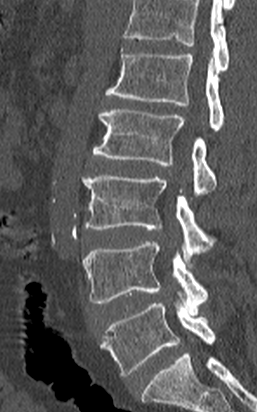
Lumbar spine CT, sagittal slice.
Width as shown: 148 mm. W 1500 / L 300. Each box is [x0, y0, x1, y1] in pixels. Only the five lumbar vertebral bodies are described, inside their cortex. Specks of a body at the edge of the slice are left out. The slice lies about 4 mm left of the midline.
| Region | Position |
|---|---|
| body of L1 | box [113, 55, 190, 106] |
| body of L2 | box [100, 111, 181, 164] |
| body of L3 | box [90, 177, 163, 229] |
| body of L4 | box [88, 243, 158, 302] |
| body of L5 | box [107, 305, 177, 375] |
The slice cuts through L1, L2, L3, L4 and L5. The cancellous bone measures about 120 HU at L1, 180 HU at L2, 190 HU at L3, 140 HU at L4 and 170 HU at L5. The angle between the upper endplate of L1 and the lower endplate of L5 is about 35°.